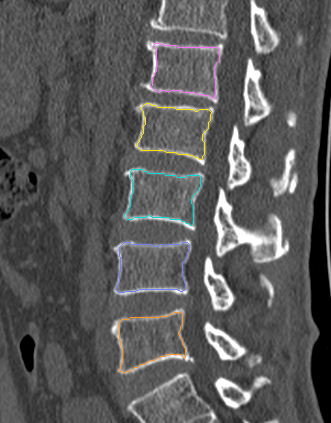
CT of the lumbar spine, sagittal slice, with regions outlined in color.
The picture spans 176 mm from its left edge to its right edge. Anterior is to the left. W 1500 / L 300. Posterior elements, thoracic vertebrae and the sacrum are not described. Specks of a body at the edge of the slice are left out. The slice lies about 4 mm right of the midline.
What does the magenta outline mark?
The cancellous bone of the L1 vertebral body. Mean attenuation inside L1: about 140 HU.
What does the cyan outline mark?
The cancellous bone of the L3 vertebral body. Mean attenuation inside L3: about 140 HU.
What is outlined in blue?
The cancellous bone of the L4 vertebral body. Mean attenuation inside L4: about 110 HU.
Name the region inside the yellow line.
The L2 vertebral body. Trabecular attenuation at L2 is about 130 HU.
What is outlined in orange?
The L5 vertebral body.